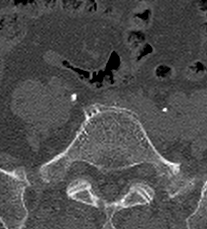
Lumbar spine CT, 5 axial slices.
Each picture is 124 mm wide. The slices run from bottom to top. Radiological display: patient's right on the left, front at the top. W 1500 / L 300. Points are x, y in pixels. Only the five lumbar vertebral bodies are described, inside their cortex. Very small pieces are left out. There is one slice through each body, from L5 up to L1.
Image 1, axial: body of L5 at (114, 139).
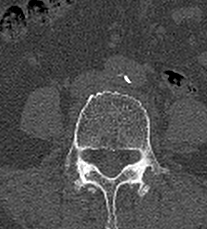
Image 2, axial: body of L4 at (117, 121).
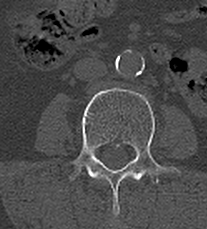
Image 3, axial: body of L3 at (118, 115).
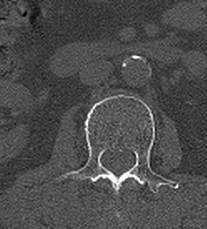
Image 4, axial: body of L2 at (125, 118).
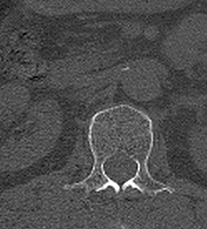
Image 5, axial: body of L1 at (123, 128).
Summary: The cancellous bone measures about 90 HU at L1, 80 HU at L2, 70 HU at L3, 80 HU at L4 and 110 HU at L5.